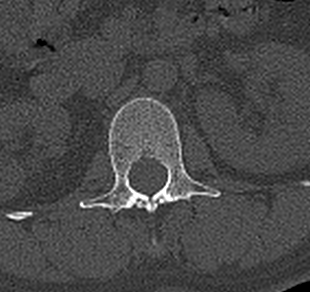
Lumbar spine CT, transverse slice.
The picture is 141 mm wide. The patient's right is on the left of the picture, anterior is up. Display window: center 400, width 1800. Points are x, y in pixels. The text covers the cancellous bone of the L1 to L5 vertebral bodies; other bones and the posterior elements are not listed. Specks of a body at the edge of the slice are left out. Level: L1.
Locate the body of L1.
(142, 123).
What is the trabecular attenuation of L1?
Mean attenuation inside L1: about 240 HU.